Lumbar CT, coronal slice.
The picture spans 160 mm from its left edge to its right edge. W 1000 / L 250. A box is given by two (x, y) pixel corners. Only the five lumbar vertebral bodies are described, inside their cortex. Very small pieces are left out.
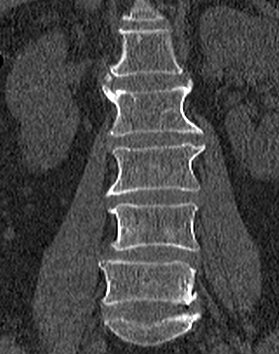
- The slice cuts through L1, L2, L3, L4 and L5.
The L1 body is at box (113, 31)-(180, 75).
L2 body: box (113, 88)-(197, 136).
L3 body: box (112, 144)-(200, 193).
L4 body: box (116, 204)-(197, 251).
L5 body: box (101, 261)-(193, 303).